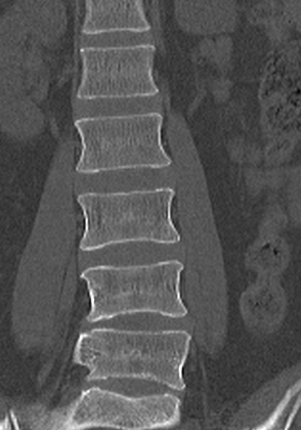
Lumbar CT, coronal slice.
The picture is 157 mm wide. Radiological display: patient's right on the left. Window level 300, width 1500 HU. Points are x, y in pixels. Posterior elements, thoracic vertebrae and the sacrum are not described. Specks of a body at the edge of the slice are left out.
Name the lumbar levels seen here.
L1, L2, L3, L4 and L5.
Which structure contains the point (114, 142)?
The L2 vertebral body.
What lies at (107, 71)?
The L1 vertebral body.
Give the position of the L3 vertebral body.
(142, 216).
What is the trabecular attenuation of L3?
Trabecular attenuation at L3 is about 140 HU.